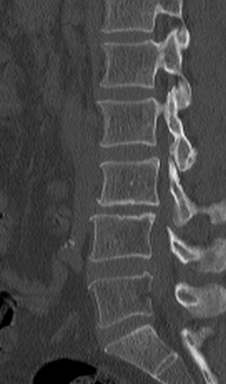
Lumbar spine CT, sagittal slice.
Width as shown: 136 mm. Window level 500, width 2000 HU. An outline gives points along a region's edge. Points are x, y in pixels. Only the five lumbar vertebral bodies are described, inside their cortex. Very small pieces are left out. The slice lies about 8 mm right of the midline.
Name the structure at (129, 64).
The L1 body.
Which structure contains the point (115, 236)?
The L4 body.
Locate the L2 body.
Outline 153,100 156,106 154,145 144,141 102,145 108,129 108,118 101,102.
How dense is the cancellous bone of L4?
Mean attenuation inside L4: about 90 HU.